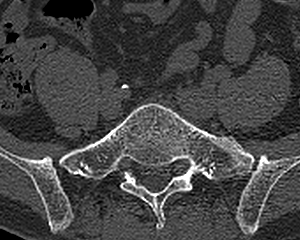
Lumbar spine CT, three planes.
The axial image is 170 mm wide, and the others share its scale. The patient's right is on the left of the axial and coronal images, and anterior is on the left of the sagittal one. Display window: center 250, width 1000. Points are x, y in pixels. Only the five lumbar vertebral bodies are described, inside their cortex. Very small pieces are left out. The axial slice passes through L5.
Image 1, axial: body of L5 at (152, 135).
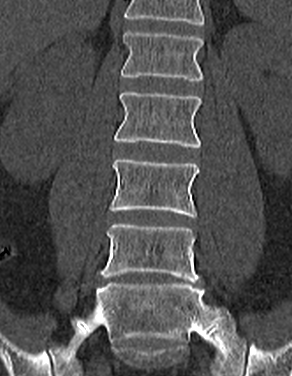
Image 2, coronal: body of L1 at (166, 56); body of L2 at (149, 117); body of L3 at (159, 186); body of L4 at (144, 249); body of L5 at (149, 310).
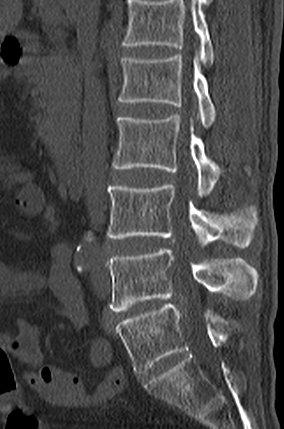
Image 3, sagittal: body of L1 at (157, 80); body of L2 at (143, 144); body of L3 at (134, 211); body of L4 at (136, 278); body of L5 at (151, 336).
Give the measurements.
Summary: Trabecular attenuation: 130 HU at L1, 120 HU at L2, 120 HU at L3, 120 HU at L4 and 130 HU at L5. Lordosis from the top of L1 to the bottom of L5 measures about 25°. Inside its endplates, L5 is about 29 mm high at the front, 25 mm centrally and 26 mm at the back. Heights of L1 within the cortex: about 24 mm anterior, 22 mm central, 24 mm posterior.